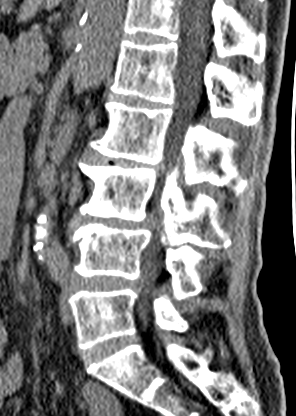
Lumbar CT, sagittal slice.
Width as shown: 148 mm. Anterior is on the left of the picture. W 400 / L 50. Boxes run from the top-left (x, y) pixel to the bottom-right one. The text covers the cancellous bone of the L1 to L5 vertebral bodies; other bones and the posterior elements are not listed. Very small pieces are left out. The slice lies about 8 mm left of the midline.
- The slice cuts through L1, L2, L3, L4 and L5.
L1 vertebral body: box (115, 45) to (175, 99).
Position of the L2 vertebral body: box (105, 106) to (169, 161).
L3 vertebral body: box (87, 169) to (151, 217).
L4 vertebral body: box (80, 227) to (147, 275).
Position of the L5 vertebral body: box (73, 293) to (131, 345).